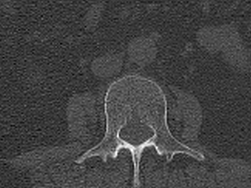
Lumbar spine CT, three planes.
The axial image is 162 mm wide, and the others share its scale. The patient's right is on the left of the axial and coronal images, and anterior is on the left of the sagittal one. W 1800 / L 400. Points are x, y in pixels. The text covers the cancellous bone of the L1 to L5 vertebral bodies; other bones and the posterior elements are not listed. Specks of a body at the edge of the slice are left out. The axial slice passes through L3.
Image 1, axial: L3 vertebral body at (131, 96).
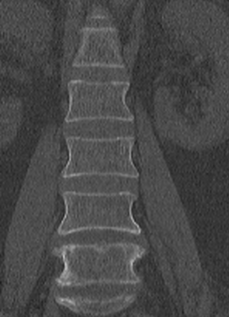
Image 2, coronal: L1 vertebral body at (99, 49); L2 vertebral body at (89, 101); L3 vertebral body at (88, 156); L4 vertebral body at (84, 211); L5 vertebral body at (84, 264).
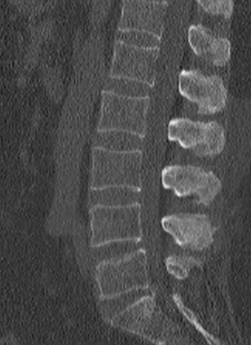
Image 3, sagittal: L1 vertebral body at (132, 62); L2 vertebral body at (124, 114); L3 vertebral body at (111, 168); L4 vertebral body at (110, 223); L5 vertebral body at (127, 273).
- The cancellous bone measures about 100 HU at L1, 90 HU at L2, 90 HU at L3, 100 HU at L4 and 100 HU at L5.
- The angle between the upper endplate of L1 and the lower endplate of L5 is about 20°.
- Inside its endplates, L5 is about 23 mm high at the front, 22 mm centrally and 23 mm at the back.
- Inside its endplates, L1 is about 24 mm high at the front, 21 mm centrally and 24 mm at the back.